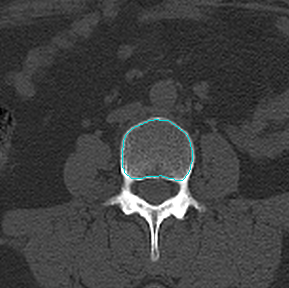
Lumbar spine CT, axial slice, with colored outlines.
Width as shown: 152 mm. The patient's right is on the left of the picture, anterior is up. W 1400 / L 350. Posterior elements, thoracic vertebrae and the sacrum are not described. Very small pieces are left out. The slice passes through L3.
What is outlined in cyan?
The cancellous bone of the L3 body.